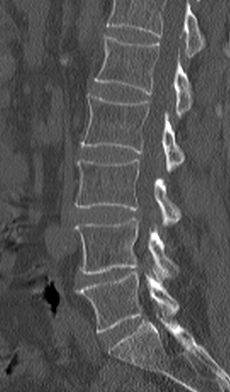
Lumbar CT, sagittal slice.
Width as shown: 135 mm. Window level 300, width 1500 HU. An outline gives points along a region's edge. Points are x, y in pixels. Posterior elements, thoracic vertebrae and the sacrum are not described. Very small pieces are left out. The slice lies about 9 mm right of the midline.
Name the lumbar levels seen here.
L1, L2, L3, L4 and L5.
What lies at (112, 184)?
The L3 body.
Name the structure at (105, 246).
The L4 body.
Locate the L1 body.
Outline 107,37 125,44 157,44 149,93 122,81 98,81 107,60.
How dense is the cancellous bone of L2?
Mean attenuation inside L2: about 60 HU.